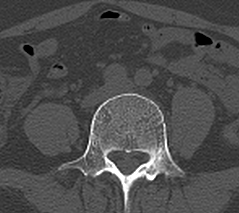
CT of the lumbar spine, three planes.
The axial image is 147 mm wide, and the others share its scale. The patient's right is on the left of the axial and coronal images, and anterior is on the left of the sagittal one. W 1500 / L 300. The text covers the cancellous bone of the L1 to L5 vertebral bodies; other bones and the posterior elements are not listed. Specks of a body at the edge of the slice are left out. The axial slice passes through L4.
Image 1, axial: L4, about 160 HU.
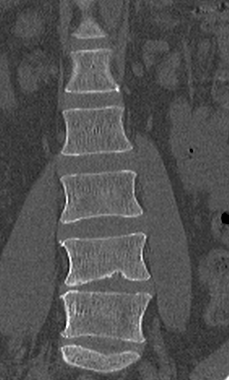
Image 2, coronal: L1, L2, L3, L4 and L5.
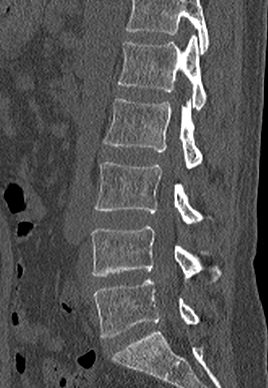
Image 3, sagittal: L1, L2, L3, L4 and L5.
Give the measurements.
The cancellous bone measures about 150 HU at L1, 140 HU at L2, 140 HU at L3, 150 HU at L4 and 160 HU at L5. The angle between the upper endplate of L1 and the lower endplate of L5 is about 25°. Inside its endplates, L4 is about 28 mm high at the front, 22 mm centrally and 24 mm at the back. Heights of L3 within the cortex: about 29 mm anterior, 24 mm central, 26 mm posterior.